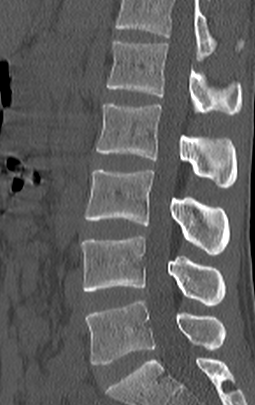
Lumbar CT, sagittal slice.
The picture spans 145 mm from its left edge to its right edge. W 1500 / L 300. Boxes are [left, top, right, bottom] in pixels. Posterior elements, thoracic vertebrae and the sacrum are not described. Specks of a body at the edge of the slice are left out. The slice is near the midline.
Findings: The slice cuts through L1, L2, L3, L4 and L5. The cancellous bone measures about 190 HU at L1, 200 HU at L2, 190 HU at L3, 210 HU at L4 and 200 HU at L5. Lordosis from the top of L1 to the bottom of L5 measures about 25°.
L1 vertebral body: box [110, 43, 168, 91].
Position of the L2 vertebral body: box [98, 105, 160, 158].
Position of the L3 vertebral body: box [86, 170, 153, 223].
Position of the L4 vertebral body: box [84, 239, 144, 288].
Position of the L5 vertebral body: box [87, 305, 153, 362].